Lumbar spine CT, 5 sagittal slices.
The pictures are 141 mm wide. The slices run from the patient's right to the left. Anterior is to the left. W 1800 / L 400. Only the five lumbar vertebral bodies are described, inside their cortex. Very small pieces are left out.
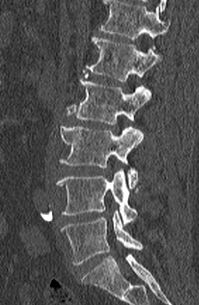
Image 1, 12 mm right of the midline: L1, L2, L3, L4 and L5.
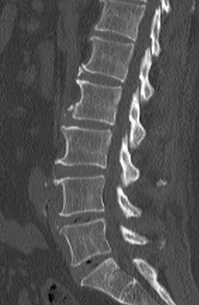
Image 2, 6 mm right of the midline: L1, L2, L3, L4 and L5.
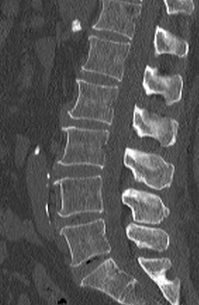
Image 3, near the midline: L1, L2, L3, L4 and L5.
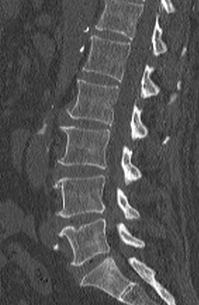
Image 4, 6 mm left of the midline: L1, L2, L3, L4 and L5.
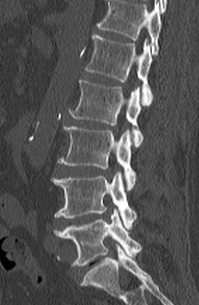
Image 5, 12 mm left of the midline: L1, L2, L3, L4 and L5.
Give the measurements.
Summary: Trabecular attenuation: 160 HU at L1, 170 HU at L2, 170 HU at L3, 160 HU at L4 and 200 HU at L5. Lordosis from the top of L1 to the bottom of L5 measures about 30°. Inside its endplates, L5 is about 28 mm high at the front, 22 mm centrally and 24 mm at the back. Heights of L3 within the cortex: about 26 mm anterior, 25 mm central, 26 mm posterior.